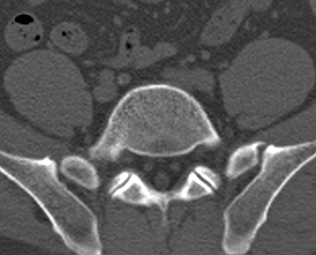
Lumbar spine CT, transverse slice.
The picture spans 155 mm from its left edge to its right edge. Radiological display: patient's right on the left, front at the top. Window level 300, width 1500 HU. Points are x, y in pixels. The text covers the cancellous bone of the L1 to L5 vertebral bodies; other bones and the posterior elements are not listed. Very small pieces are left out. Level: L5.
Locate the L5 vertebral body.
(158, 120).
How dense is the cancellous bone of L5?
The cancellous bone of L5 measures about 210 HU.